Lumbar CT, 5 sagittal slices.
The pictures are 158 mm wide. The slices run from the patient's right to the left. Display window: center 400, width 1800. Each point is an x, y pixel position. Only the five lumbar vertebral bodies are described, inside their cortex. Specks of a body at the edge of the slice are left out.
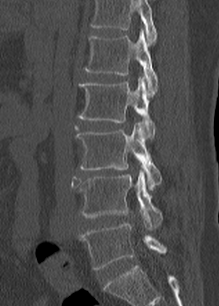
Image 1, 12 mm right of the midline: body of L1 at (109, 54); body of L2 at (108, 102); body of L3 at (103, 150); body of L4 at (104, 195); body of L5 at (110, 244).
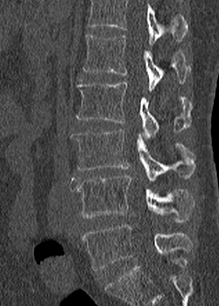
Image 2, 6 mm right of the midline: body of L1 at (105, 53); body of L2 at (101, 102); body of L3 at (97, 150); body of L4 at (100, 196); body of L5 at (105, 247).
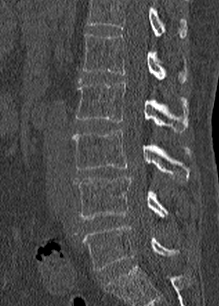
Image 3, near the midline: body of L1 at (103, 53); body of L2 at (98, 100); body of L3 at (95, 150); body of L4 at (100, 196); body of L5 at (106, 247).
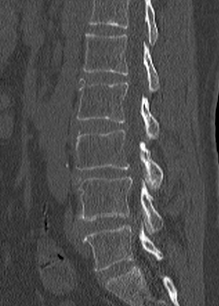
Image 4, 6 mm left of the midline: body of L1 at (105, 54); body of L2 at (99, 100); body of L3 at (97, 150); body of L4 at (101, 197); body of L5 at (109, 247).
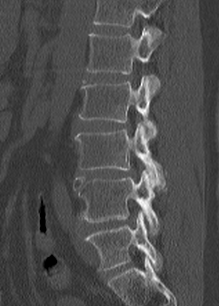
Image 5, 12 mm left of the midline: body of L1 at (109, 54); body of L2 at (110, 102); body of L3 at (100, 150); body of L4 at (106, 199); body of L5 at (113, 245).
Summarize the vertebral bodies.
The cancellous bone measures about 80 HU at L1, 80 HU at L2, 80 HU at L3, 80 HU at L4 and 100 HU at L5. Lordosis from the top of L1 to the bottom of L5 measures about 25°. Heights of L5 within the cortex: about 27 mm anterior, 22 mm central, 23 mm posterior. Inside its endplates, L3 is about 26 mm high at the front, 22 mm centrally and 26 mm at the back.